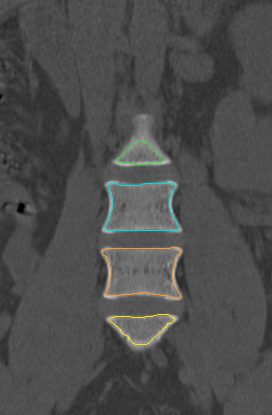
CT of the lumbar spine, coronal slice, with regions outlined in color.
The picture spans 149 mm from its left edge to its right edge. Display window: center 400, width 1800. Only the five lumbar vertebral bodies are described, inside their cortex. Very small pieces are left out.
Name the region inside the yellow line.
The cancellous bone of the L5 vertebral body. Trabecular attenuation at L5 is about 270 HU.
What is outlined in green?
The L2 vertebral body.
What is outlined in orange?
The cancellous bone of the L4 vertebral body. The cancellous bone of L4 measures about 250 HU.
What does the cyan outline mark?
The L3 vertebral body. Trabecular attenuation at L3 is about 270 HU.